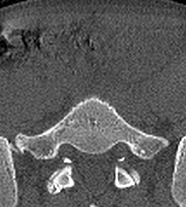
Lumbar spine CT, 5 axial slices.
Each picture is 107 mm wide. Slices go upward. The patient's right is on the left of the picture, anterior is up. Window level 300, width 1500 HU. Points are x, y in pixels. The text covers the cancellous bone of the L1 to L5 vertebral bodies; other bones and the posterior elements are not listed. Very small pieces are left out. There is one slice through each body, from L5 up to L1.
Image 1, axial: L5 body at (93, 127).
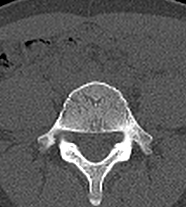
Image 2, axial: L4 body at (96, 107).
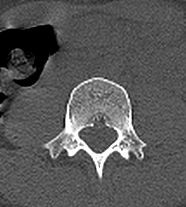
Image 3, axial: L3 body at (98, 96).
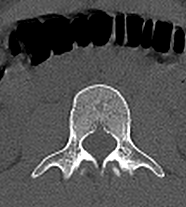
Image 4, axial: L2 body at (104, 104).
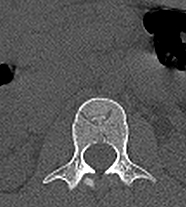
Image 5, axial: L1 body at (99, 120).
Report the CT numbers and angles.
The cancellous bone measures about 280 HU at L1, 290 HU at L2, 290 HU at L3, 290 HU at L4 and 300 HU at L5.